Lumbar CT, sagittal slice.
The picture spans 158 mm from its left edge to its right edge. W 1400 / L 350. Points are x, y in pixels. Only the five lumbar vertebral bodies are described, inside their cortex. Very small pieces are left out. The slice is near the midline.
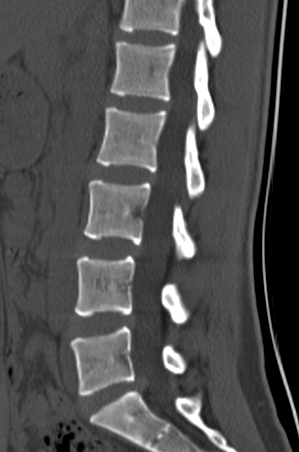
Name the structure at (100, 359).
The L5 vertebral body.
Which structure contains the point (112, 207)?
The L3 vertebral body.
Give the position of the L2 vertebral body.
(129, 140).
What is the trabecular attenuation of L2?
The cancellous bone of L2 measures about 300 HU.